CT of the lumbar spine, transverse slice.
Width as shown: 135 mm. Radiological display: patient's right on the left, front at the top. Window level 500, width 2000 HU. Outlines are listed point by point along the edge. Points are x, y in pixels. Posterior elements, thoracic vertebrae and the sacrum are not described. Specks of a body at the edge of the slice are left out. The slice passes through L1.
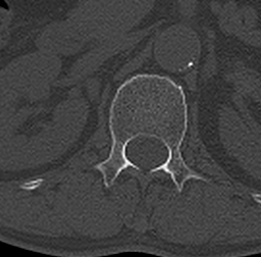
- The slice cuts through the L1 vertebral body.
- It measures about 38 mm across and 38 mm from front to back on this slice.
Position of the body of L1: outline (139, 77) (168, 80) (183, 94) (185, 128) (176, 150) (159, 136) (145, 133) (116, 146) (111, 128) (113, 104) (119, 91).